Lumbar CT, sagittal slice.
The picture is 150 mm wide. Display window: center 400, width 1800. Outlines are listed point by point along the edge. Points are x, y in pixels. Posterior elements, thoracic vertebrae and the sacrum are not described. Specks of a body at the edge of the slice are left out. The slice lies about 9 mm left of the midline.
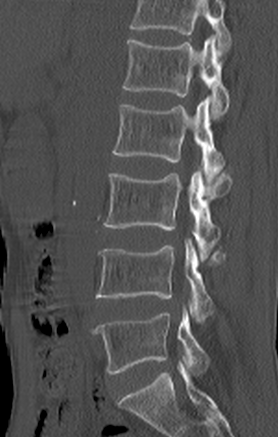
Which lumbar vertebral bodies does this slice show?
L1, L2, L3, L4 and L5.
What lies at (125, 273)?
The L4 vertebral body.
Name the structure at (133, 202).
The L3 vertebral body.
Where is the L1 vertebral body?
Outline (129, 42) (150, 48) (179, 48) (186, 44) (190, 49) (186, 92) (179, 94) (162, 88) (126, 88) (132, 63).
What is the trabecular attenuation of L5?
The cancellous bone of L5 measures about 100 HU.